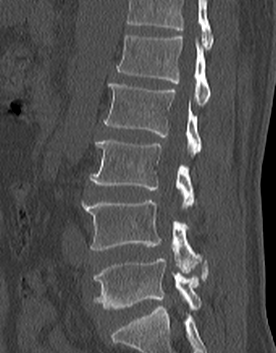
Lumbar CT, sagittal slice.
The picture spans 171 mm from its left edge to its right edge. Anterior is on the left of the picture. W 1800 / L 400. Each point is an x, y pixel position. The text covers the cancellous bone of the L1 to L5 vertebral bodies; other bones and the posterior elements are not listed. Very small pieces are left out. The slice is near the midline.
{"body of L1": "(144, 56)", "body of L2": "(132, 108)", "body of L3": "(124, 164)", "body of L4": "(114, 224)", "body of L5": "(126, 283)"}
The slice cuts through L1, L2, L3, L4 and L5. The angle between the upper endplate of L1 and the lower endplate of L5 is about 15°.